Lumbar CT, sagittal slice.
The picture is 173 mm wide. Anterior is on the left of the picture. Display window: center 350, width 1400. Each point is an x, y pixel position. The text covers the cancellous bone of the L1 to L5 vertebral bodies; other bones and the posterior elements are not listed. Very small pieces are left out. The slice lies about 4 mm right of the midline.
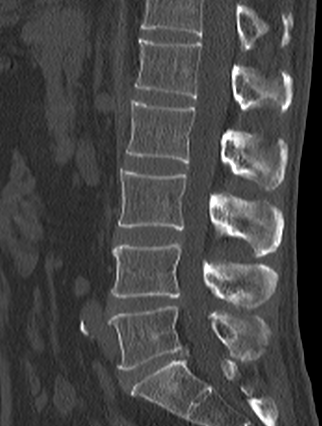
Position of the L1 vertebral body: (171, 68).
The L2 vertebral body is at (157, 132).
The L3 vertebral body is at (147, 200).
Position of the L4 vertebral body: (141, 271).
The L5 vertebral body is at (143, 335).
- Lumbar vertebral bodies on this slice: L1, L2, L3, L4 and L5.
- The cancellous bone measures about 110 HU at L1, 120 HU at L2, 90 HU at L3, 100 HU at L4 and 110 HU at L5.